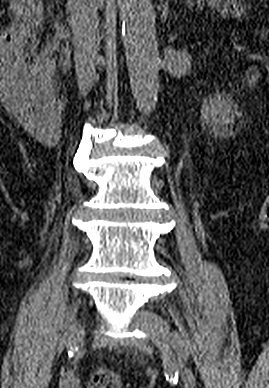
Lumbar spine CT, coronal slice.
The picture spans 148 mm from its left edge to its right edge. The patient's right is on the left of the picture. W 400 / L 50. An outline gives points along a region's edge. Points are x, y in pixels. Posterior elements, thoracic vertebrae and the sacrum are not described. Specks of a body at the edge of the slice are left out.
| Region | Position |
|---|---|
| body of L3 | outline (106, 159) (155, 161) (142, 172) (142, 179) (158, 206) (95, 206) (105, 182) (95, 177) (93, 165) |
| body of L4 | outline (94, 224) (161, 226) (162, 231) (152, 241) (150, 249) (153, 263) (160, 272) (89, 269) (98, 251) (98, 243) (91, 233) (91, 225) |
| body of L5 | outline (90, 284) (127, 284) (135, 288) (151, 287) (153, 291) (118, 319) (100, 304) (94, 292) (87, 289) |
The slice cuts through L3, L4 and L5. Trabecular attenuation: 150 HU at L3, 150 HU at L4 and 150 HU at L5.